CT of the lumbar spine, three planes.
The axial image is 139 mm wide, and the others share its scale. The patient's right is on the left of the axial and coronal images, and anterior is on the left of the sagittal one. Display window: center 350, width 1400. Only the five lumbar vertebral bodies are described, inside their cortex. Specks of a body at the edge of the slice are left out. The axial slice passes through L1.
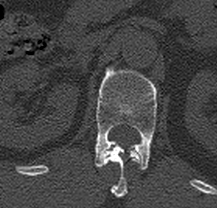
Image 1, axial: L1, about 140 HU.
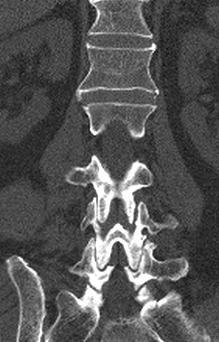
Image 2, coronal: L1 and L2.
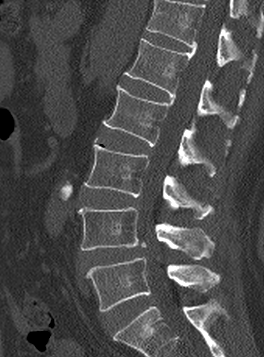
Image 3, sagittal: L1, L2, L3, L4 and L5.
- Trabecular attenuation: 140 HU at L1, 130 HU at L2, 120 HU at L3, 120 HU at L4 and 150 HU at L5.
- Lordosis from the top of L1 to the bottom of L5 measures about 35°.
- Heights of L3 within the cortex: about 26 mm anterior, 22 mm central, 25 mm posterior.
- Heights of L4 within the cortex: about 26 mm anterior, 21 mm central, 24 mm posterior.